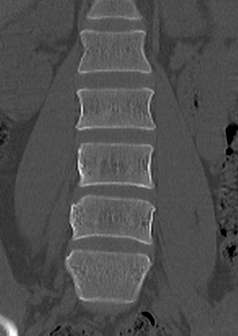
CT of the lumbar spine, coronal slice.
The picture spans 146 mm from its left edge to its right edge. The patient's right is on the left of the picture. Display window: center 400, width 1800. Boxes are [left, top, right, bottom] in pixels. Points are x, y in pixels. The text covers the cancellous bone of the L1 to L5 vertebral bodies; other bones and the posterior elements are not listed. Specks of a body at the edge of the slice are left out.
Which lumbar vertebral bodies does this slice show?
L1, L2, L3, L4 and L5.
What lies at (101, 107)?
The L2 body.
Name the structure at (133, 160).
The L3 body.
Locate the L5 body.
Box [67, 252, 149, 302].
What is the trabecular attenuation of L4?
Trabecular attenuation at L4 is about 160 HU.